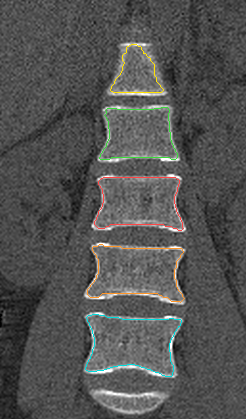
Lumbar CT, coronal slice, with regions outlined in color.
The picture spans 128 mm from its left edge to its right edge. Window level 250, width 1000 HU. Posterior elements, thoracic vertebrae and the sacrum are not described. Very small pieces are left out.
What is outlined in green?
The cancellous bone of the L2 vertebral body. The cancellous bone of L2 measures about 150 HU.
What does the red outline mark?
The L3 vertebral body. Trabecular attenuation at L3 is about 150 HU.
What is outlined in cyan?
The cancellous bone of the L5 vertebral body.
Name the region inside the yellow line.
The L1 vertebral body. Mean attenuation inside L1: about 170 HU.
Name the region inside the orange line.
The cancellous bone of the L4 vertebral body. Trabecular attenuation at L4 is about 150 HU.